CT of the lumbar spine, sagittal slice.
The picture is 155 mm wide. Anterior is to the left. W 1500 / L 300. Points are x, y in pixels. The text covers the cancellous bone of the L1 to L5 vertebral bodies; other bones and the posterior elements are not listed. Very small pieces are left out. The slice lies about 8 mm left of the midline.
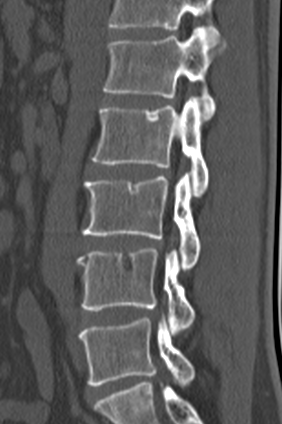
Position of the L1 body: (149, 67).
L2 body: (129, 135).
The L3 body is at (117, 208).
L4 body: (112, 279).
Position of the L5 body: (113, 352).
- The slice shows the L1, L2, L3, L4 and L5 vertebral bodies.
- Trabecular attenuation: 140 HU at L1, 150 HU at L2, 130 HU at L3, 140 HU at L4 and 150 HU at L5.